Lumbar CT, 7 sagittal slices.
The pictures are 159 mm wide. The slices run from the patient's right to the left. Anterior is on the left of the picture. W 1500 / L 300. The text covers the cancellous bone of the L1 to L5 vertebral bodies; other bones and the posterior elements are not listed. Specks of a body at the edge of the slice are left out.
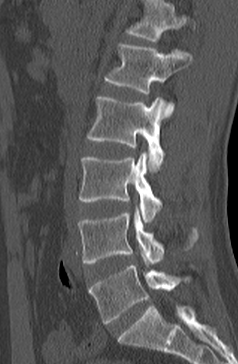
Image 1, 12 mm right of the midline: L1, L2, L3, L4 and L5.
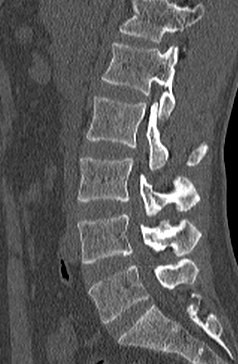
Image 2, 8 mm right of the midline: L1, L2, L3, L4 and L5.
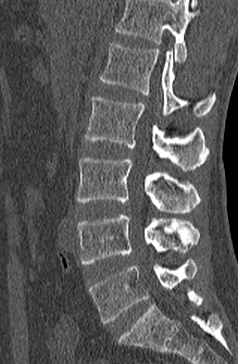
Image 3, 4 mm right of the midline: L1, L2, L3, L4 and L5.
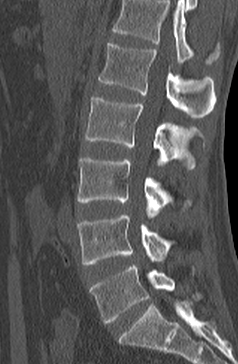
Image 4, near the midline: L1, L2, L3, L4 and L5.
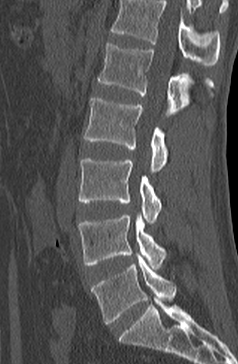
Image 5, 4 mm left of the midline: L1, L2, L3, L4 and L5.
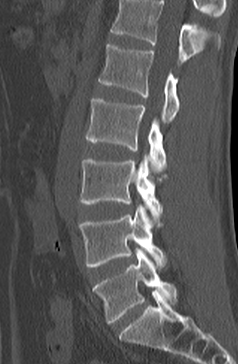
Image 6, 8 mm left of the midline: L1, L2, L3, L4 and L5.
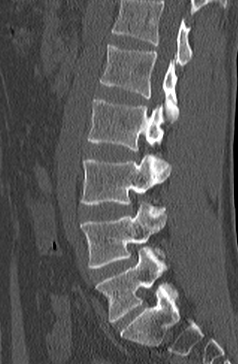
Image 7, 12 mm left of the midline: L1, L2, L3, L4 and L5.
Summary: The cancellous bone measures about 140 HU at L1, 160 HU at L2, 160 HU at L3, 160 HU at L4 and 180 HU at L5. Lordosis from the top of L1 to the bottom of L5 measures about 35°. Inside its endplates, L3 is about 28 mm high at the front, 24 mm centrally and 25 mm at the back. Heights of L2 within the cortex: about 28 mm anterior, 24 mm central, 28 mm posterior.